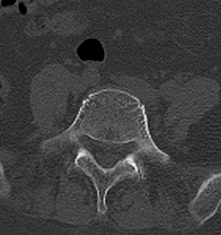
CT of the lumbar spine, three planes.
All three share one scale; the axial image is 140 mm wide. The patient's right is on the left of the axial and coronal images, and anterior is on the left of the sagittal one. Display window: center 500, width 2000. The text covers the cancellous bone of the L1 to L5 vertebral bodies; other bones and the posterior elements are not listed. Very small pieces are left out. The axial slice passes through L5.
Image 1, axial: L5, about 130 HU.
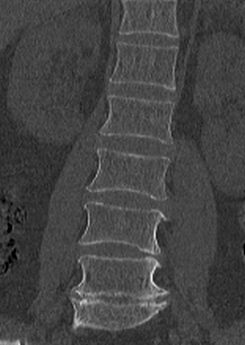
Image 2, coronal: L1, L2, L3, L4 and L5.
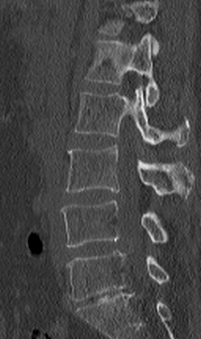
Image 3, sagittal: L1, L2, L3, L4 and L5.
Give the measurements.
The cancellous bone measures about 100 HU at L1, 90 HU at L2, 90 HU at L3, 100 HU at L4 and 110 HU at L5. Lordosis from the top of L1 to the bottom of L5 measures about 20°. Heights of L5 within the cortex: about 26 mm anterior, 20 mm central, 22 mm posterior. Heights of L2 within the cortex: about 26 mm anterior, 22 mm central, 24 mm posterior.